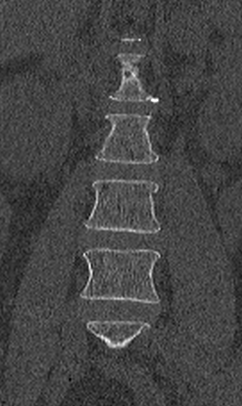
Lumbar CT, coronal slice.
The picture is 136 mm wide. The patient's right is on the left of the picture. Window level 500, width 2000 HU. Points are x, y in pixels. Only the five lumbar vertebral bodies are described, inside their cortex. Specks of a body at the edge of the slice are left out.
Findings: The slice shows the L1, L2, L3, L4 and L5 vertebral bodies. The cancellous bone measures about 140 HU at L2, 130 HU at L3 and 150 HU at L4.
The L1 vertebral body appears in 2 pieces: (130, 92); (125, 57).
L2 vertebral body: (128, 143).
The L3 vertebral body is at (120, 204).
The L4 vertebral body is at (115, 274).
The L5 vertebral body is at (117, 332).